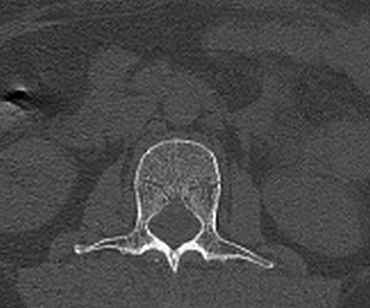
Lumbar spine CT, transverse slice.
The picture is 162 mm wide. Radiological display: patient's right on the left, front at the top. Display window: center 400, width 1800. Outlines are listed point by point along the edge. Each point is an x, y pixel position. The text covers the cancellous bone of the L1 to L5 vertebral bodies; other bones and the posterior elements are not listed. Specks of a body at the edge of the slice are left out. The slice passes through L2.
L2 vertebral body: outline 164,142 193,142 214,156 219,195 211,221 202,221 181,196 171,197 143,219 137,173 145,155.
Findings: The slice cuts through the L2 vertebral body. Here it is about 35 mm across and 34 mm from front to back.